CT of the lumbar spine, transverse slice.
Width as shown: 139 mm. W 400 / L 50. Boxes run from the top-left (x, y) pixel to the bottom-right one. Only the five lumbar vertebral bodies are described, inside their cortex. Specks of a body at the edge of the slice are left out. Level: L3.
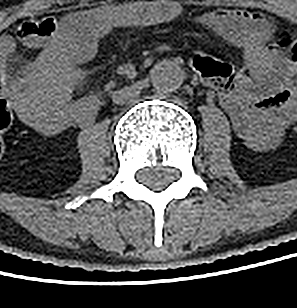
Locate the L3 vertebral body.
Box (117, 104) to (194, 168).
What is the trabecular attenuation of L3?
The cancellous bone of L3 measures about 240 HU.